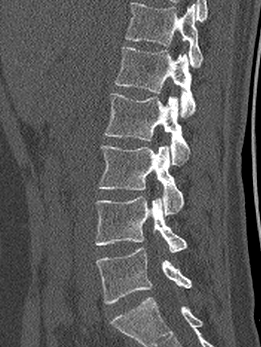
Lumbar CT, 7 sagittal slices.
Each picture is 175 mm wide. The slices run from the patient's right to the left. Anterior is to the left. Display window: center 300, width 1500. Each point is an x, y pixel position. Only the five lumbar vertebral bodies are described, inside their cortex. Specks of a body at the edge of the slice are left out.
Image 1, 12 mm right of the midline: L1 vertebral body at (145, 69); L2 vertebral body at (133, 118); L3 vertebral body at (125, 168); L4 vertebral body at (118, 221); L5 vertebral body at (120, 275).
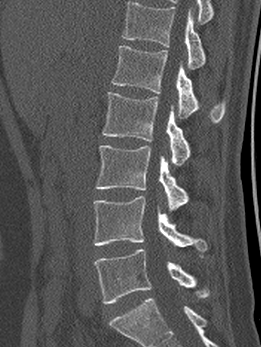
Image 2, 8 mm right of the midline: L1 vertebral body at (144, 69); L2 vertebral body at (126, 117); L3 vertebral body at (121, 168); L4 vertebral body at (116, 221); L5 vertebral body at (118, 276).
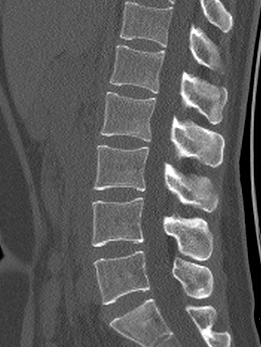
Image 3, 4 mm right of the midline: L1 vertebral body at (138, 68); L2 vertebral body at (123, 116); L3 vertebral body at (116, 168); L4 vertebral body at (111, 221); L5 vertebral body at (118, 276).
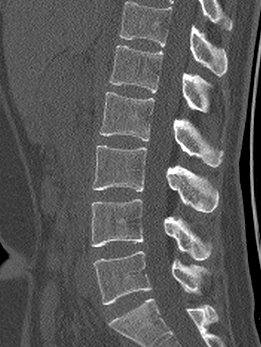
Image 4, near the midline: L1 vertebral body at (131, 67); L2 vertebral body at (123, 116); L3 vertebral body at (115, 168); L4 vertebral body at (109, 221); L5 vertebral body at (116, 277).
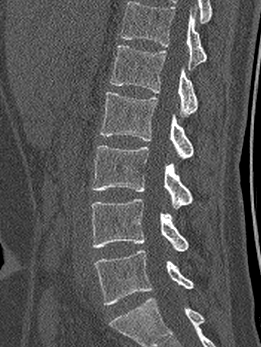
Image 5, 4 mm left of the midline: L1 vertebral body at (131, 67); L2 vertebral body at (124, 116); L3 vertebral body at (115, 168); L4 vertebral body at (111, 221); L5 vertebral body at (118, 277).
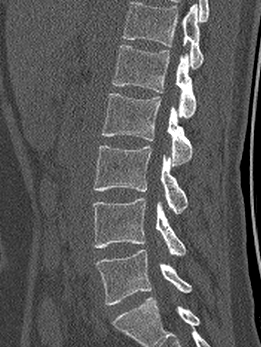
Image 6, 8 mm left of the midline: L1 vertebral body at (145, 69); L2 vertebral body at (125, 116); L3 vertebral body at (116, 168); L4 vertebral body at (112, 221); L5 vertebral body at (121, 276).
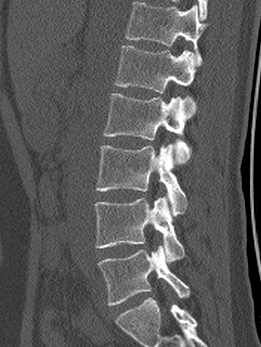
Image 7, 12 mm left of the midline: L1 vertebral body at (146, 69); L2 vertebral body at (126, 116); L3 vertebral body at (119, 168); L4 vertebral body at (116, 222); L5 vertebral body at (125, 276).
Summary: The cancellous bone measures about 150 HU at L1, 160 HU at L2, 160 HU at L3, 160 HU at L4 and 170 HU at L5. Lordosis from the top of L1 to the bottom of L5 measures about 35°. Inside its endplates, L2 is about 28 mm high at the front, 22 mm centrally and 25 mm at the back. Heights of L4 within the cortex: about 26 mm anterior, 23 mm central, 26 mm posterior.